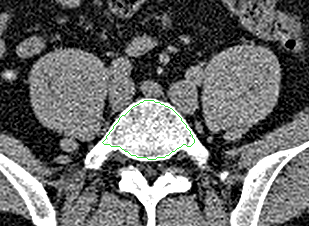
CT of the lumbar spine, axial slice, with regions outlined in color.
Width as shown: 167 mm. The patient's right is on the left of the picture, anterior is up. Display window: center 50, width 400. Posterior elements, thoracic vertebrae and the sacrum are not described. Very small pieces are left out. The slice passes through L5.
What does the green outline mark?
The body of L5.